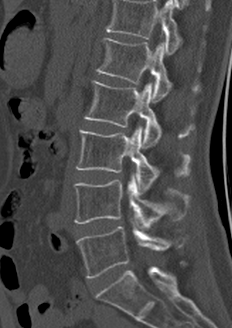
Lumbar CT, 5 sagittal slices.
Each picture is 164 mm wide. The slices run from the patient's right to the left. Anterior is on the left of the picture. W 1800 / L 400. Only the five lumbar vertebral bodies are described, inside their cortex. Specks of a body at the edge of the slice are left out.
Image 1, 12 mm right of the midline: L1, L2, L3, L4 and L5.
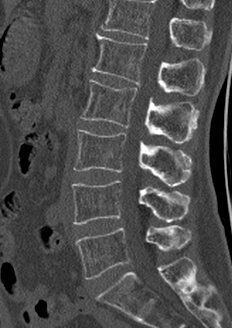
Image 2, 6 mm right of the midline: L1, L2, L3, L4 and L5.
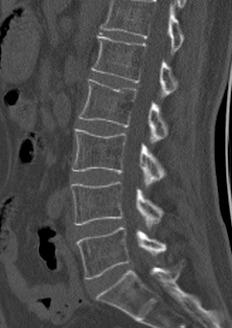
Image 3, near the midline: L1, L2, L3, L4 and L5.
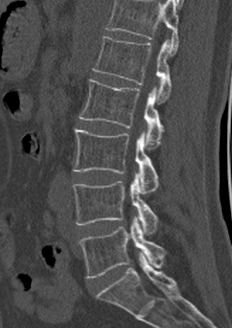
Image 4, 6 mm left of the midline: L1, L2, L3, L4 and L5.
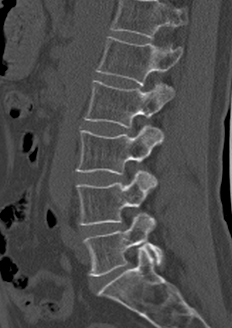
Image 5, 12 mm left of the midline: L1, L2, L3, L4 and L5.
The cancellous bone measures about 80 HU at L1, 70 HU at L2, 50 HU at L3, 60 HU at L4 and 60 HU at L5. Lordosis from the top of L1 to the bottom of L5 measures about 40°. Heights of L1 within the cortex: about 24 mm anterior, 24 mm central, 26 mm posterior. Inside its endplates, L2 is about 28 mm high at the front, 21 mm centrally and 26 mm at the back.